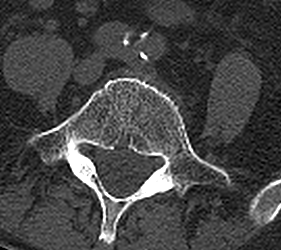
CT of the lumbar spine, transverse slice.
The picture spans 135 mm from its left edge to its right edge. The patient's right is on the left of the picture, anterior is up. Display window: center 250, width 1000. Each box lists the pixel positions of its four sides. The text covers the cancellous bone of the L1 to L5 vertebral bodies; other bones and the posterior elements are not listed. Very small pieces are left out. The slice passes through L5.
Findings: The slice cuts through the L5 vertebral body. Here it is about 58 mm across and 38 mm from front to back. Mean attenuation inside L5: about 110 HU.
Position of the body of L5: box left=70, top=80, right=190, bottom=158.